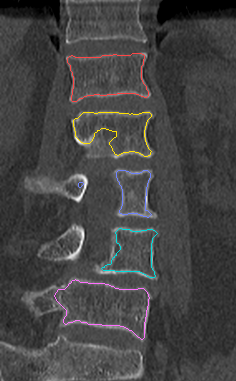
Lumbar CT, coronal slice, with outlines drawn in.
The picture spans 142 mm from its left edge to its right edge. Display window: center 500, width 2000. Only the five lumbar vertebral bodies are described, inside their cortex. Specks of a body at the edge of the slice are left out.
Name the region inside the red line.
The L1 body.
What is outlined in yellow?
The L2 body. Trabecular attenuation at L2 is about 90 HU.
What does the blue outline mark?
The cancellous bone of the L3 body.
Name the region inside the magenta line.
The L5 body. Trabecular attenuation at L5 is about 90 HU.
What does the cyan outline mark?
The L4 body. Mean attenuation inside L4: about 120 HU.